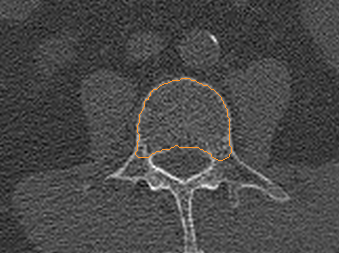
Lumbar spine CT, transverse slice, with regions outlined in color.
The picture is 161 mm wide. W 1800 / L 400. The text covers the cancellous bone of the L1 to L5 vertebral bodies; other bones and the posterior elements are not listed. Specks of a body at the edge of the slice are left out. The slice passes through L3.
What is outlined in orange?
The L3 body. Trabecular attenuation at L3 is about 100 HU.